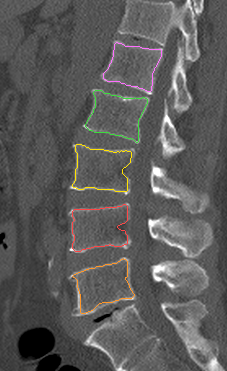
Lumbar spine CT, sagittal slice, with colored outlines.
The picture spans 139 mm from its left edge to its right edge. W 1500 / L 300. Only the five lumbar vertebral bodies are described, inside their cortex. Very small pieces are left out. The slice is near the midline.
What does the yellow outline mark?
The L3 vertebral body.
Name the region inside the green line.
The L2 vertebral body.
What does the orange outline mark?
The cancellous bone of the L5 vertebral body. Mean attenuation inside L5: about 90 HU.
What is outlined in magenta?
The cancellous bone of the L1 vertebral body.
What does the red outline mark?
The L4 vertebral body. The cancellous bone of L4 measures about 80 HU.